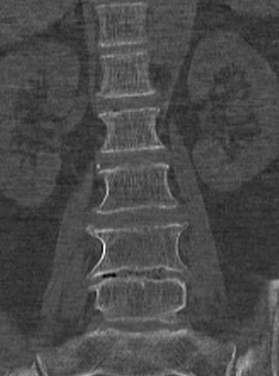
Lumbar spine CT, coronal slice.
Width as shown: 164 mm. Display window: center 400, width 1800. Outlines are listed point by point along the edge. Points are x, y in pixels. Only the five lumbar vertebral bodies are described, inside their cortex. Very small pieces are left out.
Body of L1: outline 134,54 143,56 143,77 149,92 142,95 103,95 108,80 105,58.
Position of the body of L2: outline 144,110 155,111 151,115 150,129 153,138 159,146 143,149 106,150 113,134 113,125 104,115 117,115.
The body of L3 is at outline 159,165 165,168 164,186 174,202 170,206 101,210 110,191 106,172.
The body of L4 is at outline 153,226 180,226 176,248 177,257 183,270 165,266 124,267 93,274 103,259 106,247 90,228 94,231 122,231.
The body of L5 is at outline 118,279 177,280 183,285 184,295 183,304 173,313 173,322 107,319 93,286.
- Lumbar vertebral bodies on this slice: L1, L2, L3, L4 and L5.
- The cancellous bone measures about 110 HU at L1, 90 HU at L2, 60 HU at L3, 60 HU at L4 and 60 HU at L5.